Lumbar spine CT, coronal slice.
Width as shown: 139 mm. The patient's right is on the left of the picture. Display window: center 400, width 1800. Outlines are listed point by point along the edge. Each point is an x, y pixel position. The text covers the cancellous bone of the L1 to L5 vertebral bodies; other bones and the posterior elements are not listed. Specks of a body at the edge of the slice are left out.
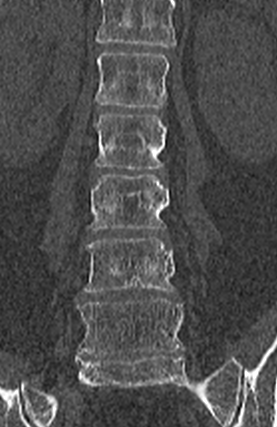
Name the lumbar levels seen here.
L1, L2, L3, L4 and L5.
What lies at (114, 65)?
The L1 vertebral body.
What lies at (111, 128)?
The L2 vertebral body.
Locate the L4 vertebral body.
Outline (141, 238) (158, 240) (169, 251) (171, 272) (163, 276) (171, 290) (139, 279) (121, 288) (87, 290) (93, 275) (94, 242), except outline (127, 261) (131, 261) (131, 268) (125, 270) (123, 268) (123, 263).